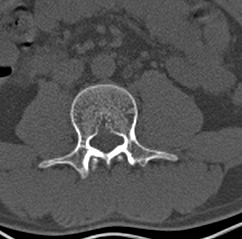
Lumbar spine CT, three planes.
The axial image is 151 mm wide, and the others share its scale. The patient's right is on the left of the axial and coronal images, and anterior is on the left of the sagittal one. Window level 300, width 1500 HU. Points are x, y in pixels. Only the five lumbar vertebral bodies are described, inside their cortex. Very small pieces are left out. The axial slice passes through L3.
Image 1, axial: body of L3 at (103, 105).
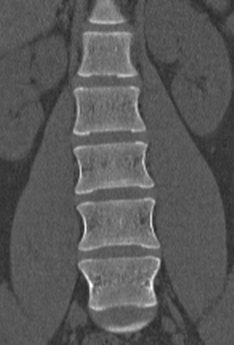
Image 2, coronal: body of L1 at (106, 54); body of L2 at (100, 109); body of L3 at (101, 165); body of L4 at (106, 222); body of L5 at (112, 282).
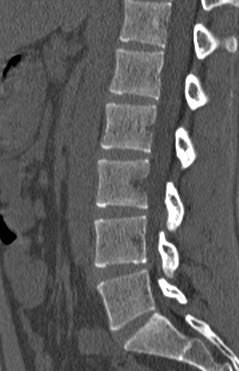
Image 3, sagittal: body of L1 at (137, 73); body of L2 at (125, 126); body of L3 at (119, 183); body of L4 at (118, 240); body of L5 at (125, 297).
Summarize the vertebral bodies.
Summary: The cancellous bone measures about 200 HU at L1, 200 HU at L2, 190 HU at L3, 190 HU at L4 and 210 HU at L5. The angle between the upper endplate of L1 and the lower endplate of L5 is about 35°. Heights of L5 within the cortex: about 29 mm anterior, 23 mm central, 24 mm posterior. Inside its endplates, L3 is about 25 mm high at the front, 25 mm centrally and 28 mm at the back.